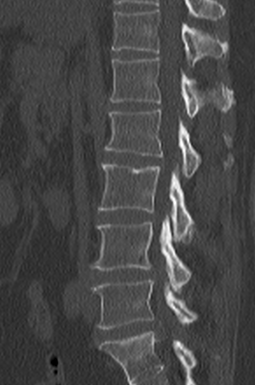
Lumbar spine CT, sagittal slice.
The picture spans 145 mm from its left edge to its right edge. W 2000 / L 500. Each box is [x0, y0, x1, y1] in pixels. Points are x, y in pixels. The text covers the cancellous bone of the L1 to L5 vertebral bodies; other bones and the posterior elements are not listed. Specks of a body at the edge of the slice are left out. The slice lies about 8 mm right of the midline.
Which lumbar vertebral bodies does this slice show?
L1, L2, L3, L4 and L5.
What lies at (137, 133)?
The body of L2.
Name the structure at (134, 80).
The body of L1.
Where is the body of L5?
Box [96, 282, 151, 328].
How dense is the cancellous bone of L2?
The cancellous bone of L2 measures about 130 HU.